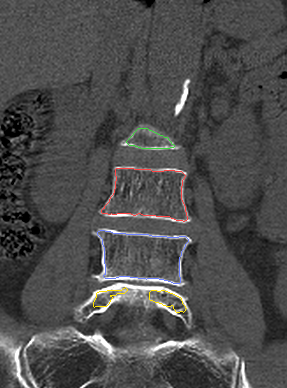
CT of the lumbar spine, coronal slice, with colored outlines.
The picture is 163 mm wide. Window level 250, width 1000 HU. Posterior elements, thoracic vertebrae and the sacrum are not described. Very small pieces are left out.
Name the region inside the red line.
The cancellous bone of the L3 body. Mean attenuation inside L3: about 60 HU.
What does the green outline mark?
The L2 body.
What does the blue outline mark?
The cancellous bone of the L4 body. The cancellous bone of L4 measures about 70 HU.
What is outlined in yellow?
The cancellous bone of the L5 body.